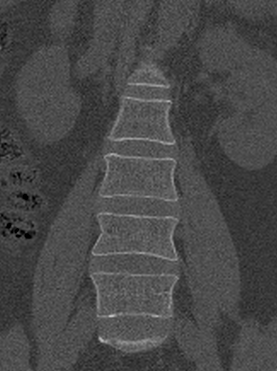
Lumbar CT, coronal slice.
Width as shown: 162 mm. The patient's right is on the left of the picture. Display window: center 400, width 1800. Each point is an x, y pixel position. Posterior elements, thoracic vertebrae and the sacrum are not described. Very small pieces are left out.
Findings: The slice cuts through L1, L2, L3, L4 and L5.
L1 vertebral body: (145, 77).
The L2 vertebral body is at (139, 119).
Position of the L3 vertebral body: (137, 176).
The L4 vertebral body is at (119, 233).
L5 vertebral body: (116, 292).